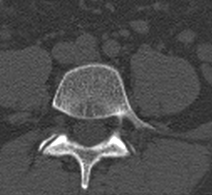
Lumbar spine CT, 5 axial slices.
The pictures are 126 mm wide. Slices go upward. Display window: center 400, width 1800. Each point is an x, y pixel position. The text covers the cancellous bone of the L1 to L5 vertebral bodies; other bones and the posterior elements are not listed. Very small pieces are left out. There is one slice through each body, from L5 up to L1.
Image 1, axial: L5 vertebral body at (94, 91).
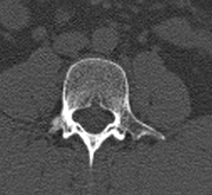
Image 2, axial: L4 vertebral body at (94, 78).
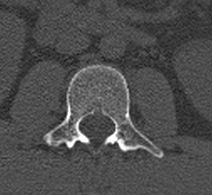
Image 3, axial: L3 vertebral body at (97, 89).
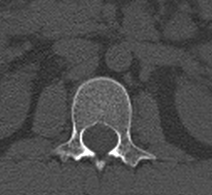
Image 4, axial: L2 vertebral body at (101, 100).
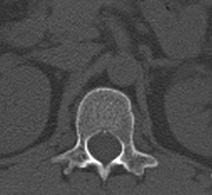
Image 5, axial: L1 vertebral body at (104, 110).
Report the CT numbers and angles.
Trabecular attenuation: 180 HU at L1, 190 HU at L2, 190 HU at L3, 200 HU at L4 and 200 HU at L5.